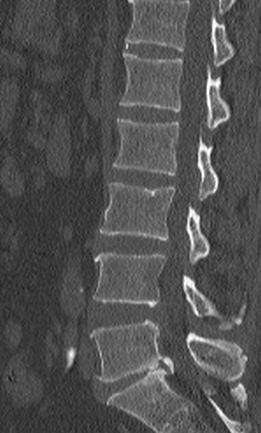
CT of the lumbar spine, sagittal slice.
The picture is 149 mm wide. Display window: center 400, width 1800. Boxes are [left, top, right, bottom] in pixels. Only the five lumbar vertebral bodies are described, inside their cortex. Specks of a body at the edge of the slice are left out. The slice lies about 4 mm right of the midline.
Position of the L1 body: box [123, 55, 181, 109].
L2 body: box [116, 120, 177, 172].
The L3 body is at box [102, 184, 172, 237].
Position of the L4 body: box [96, 254, 163, 302].
The L5 body is at box [94, 323, 158, 381].
Findings: Lumbar vertebral bodies on this slice: L1, L2, L3, L4 and L5. The cancellous bone measures about 190 HU at L1, 160 HU at L2, 150 HU at L3, 150 HU at L4 and 190 HU at L5. The angle between the upper endplate of L1 and the lower endplate of L5 is about 20°.